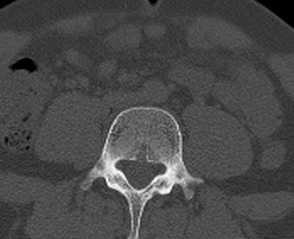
Lumbar spine CT, three planes.
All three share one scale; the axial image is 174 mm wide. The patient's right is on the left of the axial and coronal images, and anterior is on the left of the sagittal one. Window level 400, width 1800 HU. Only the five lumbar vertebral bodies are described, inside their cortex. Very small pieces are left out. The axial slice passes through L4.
Image 1, axial: L4, about 190 HU.
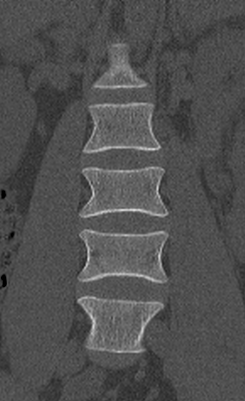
Image 2, coronal: L1, L2, L3, L4 and L5.
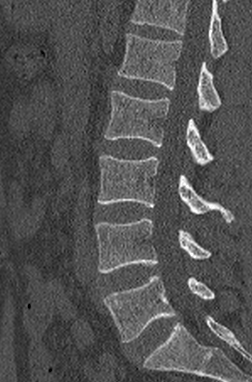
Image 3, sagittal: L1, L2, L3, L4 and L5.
The cancellous bone measures about 200 HU at L1, 200 HU at L2, 200 HU at L3, 210 HU at L4 and 210 HU at L5. Lordosis from the top of L1 to the bottom of L5 measures about 45°. Heights of L5 within the cortex: about 28 mm anterior, 16 mm central, 22 mm posterior. Heights of L2 within the cortex: about 26 mm anterior, 20 mm central, 25 mm posterior.